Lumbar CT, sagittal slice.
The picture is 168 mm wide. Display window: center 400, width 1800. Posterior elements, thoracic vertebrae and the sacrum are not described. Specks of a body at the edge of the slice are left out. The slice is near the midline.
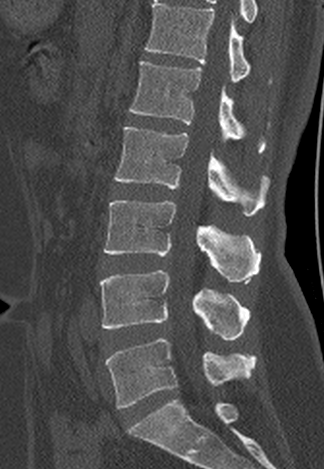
The slice cuts through L1, L2, L3, L4 and L5. Trabecular attenuation: 230 HU at L1, 240 HU at L2, 220 HU at L3, 250 HU at L4 and 250 HU at L5. Lordosis from the top of L1 to the bottom of L5 measures about 30°. Inside its endplates, L4 is about 24 mm high at the front, 23 mm centrally and 25 mm at the back.